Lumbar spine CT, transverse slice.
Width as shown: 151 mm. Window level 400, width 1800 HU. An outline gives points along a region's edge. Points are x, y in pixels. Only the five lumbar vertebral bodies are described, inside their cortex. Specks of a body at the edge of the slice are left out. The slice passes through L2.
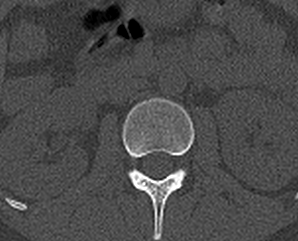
The L2 vertebral body is shown. The cancellous bone of L2 covers about 7.4 cm² here. The cancellous bone of L2 measures about 240 HU.
The L2 vertebral body is at outline 154,100 174,104 186,114 191,142 182,153 153,149 135,155 127,147 125,126 130,115 139,105.